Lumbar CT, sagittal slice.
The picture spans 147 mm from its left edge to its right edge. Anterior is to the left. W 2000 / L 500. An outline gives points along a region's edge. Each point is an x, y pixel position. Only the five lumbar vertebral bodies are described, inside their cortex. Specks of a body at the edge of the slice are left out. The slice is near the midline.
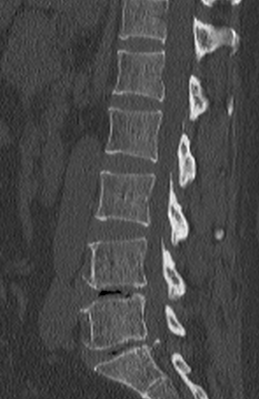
Lumbar vertebral bodies on this slice: L1, L2, L3, L4 and L5. The angle between the upper endplate of L1 and the lower endplate of L5 is about 15°. Heights of L2 within the cortex: about 26 mm anterior, 24 mm central, 26 mm posterior.
{"L1 body": "outline 122,50 163,53 163,66 157,75 163,85 161,100 141,93 115,92 121,76", "L2 body": "outline 113,107 122,111 161,113 155,135 156,160 120,152 106,152 112,128", "L3 body": "outline 103,172 131,177 150,175 153,178 149,195 145,199 148,223 126,218 98,217 103,193", "L4 body": "outline 135,239 144,239 142,286 103,280 93,286 88,280 93,277 93,244", "L5 body": "outline 136,295 142,297 144,338 127,339 102,349 91,348 89,345 93,342 93,321 87,313 88,309 102,298 127,301"}